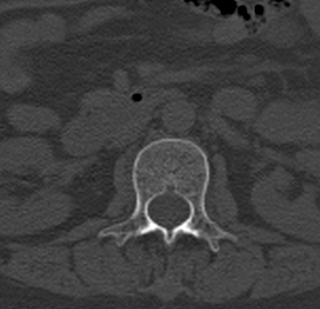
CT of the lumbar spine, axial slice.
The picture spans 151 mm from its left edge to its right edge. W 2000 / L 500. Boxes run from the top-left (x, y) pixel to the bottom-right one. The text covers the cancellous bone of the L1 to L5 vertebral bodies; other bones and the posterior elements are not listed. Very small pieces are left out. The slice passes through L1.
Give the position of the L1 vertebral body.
Box (136, 141) to (207, 205).
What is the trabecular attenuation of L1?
Trabecular attenuation at L1 is about 150 HU.